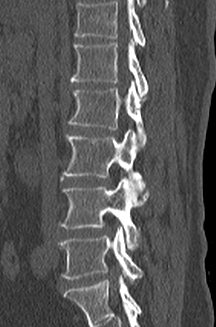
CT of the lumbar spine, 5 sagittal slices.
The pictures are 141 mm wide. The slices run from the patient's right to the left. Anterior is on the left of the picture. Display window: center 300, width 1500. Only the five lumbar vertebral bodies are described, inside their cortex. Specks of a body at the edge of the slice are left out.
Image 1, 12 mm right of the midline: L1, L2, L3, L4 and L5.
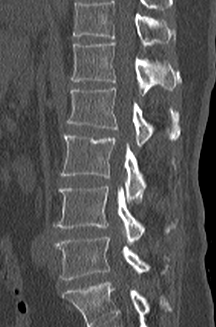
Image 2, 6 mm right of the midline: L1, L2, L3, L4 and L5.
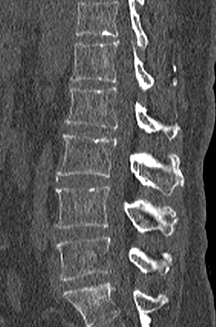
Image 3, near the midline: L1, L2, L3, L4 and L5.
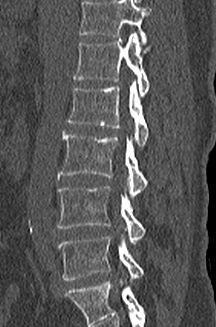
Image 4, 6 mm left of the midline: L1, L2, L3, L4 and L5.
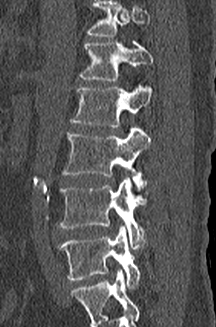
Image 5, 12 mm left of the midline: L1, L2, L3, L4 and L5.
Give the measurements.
Summary: Trabecular attenuation: 130 HU at L1, 120 HU at L2, 120 HU at L3, 120 HU at L4 and 120 HU at L5. The angle between the upper endplate of L1 and the lower endplate of L5 is about 10°. Inside its endplates, L2 is about 22 mm high at the front, 21 mm centrally and 26 mm at the back. Heights of L3 within the cortex: about 25 mm anterior, 20 mm central, 24 mm posterior.